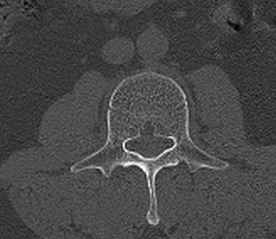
CT of the lumbar spine, three planes.
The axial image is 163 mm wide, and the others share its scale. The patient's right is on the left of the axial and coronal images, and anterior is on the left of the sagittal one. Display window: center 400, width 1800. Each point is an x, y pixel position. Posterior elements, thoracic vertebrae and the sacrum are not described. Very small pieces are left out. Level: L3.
Image 1, axial: body of L3 at (148, 97).
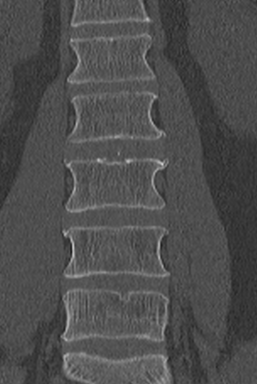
Image 2, coronal: body of L1 at (119, 59); body of L2 at (126, 115); body of L3 at (98, 183); body of L4 at (134, 250); body of L5 at (105, 313).
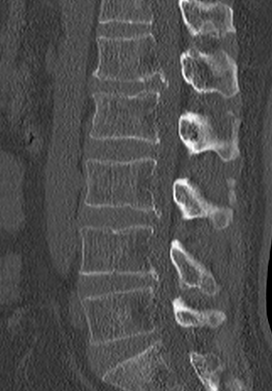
Image 3, sagittal: body of L1 at (122, 59); body of L2 at (118, 115); body of L3 at (110, 183); body of L4 at (105, 250); body of L5 at (117, 315).
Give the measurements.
Trabecular attenuation: 100 HU at L1, 100 HU at L2, 90 HU at L3, 80 HU at L4 and 100 HU at L5. The angle from the top of L1 to the bottom of L5 measures less than 10°. Inside its endplates, L2 is about 26 mm high at the front, 22 mm centrally and 30 mm at the back. Heights of L1 within the cortex: about 26 mm anterior, 25 mm central, 26 mm posterior.